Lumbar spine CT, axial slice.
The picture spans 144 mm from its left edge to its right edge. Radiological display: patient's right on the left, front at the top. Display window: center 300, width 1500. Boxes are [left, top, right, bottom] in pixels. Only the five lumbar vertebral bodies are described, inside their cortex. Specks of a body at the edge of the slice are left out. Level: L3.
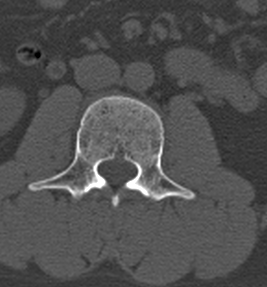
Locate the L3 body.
Box [77, 99, 161, 174].
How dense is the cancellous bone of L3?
The cancellous bone of L3 measures about 180 HU.